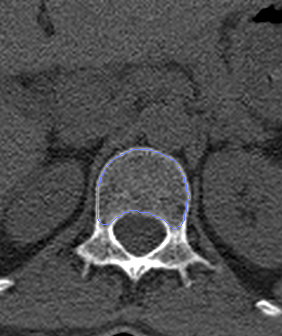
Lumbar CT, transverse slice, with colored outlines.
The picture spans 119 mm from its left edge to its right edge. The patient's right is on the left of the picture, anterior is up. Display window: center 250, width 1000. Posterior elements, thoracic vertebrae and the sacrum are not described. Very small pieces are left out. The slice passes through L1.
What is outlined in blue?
The L1 vertebral body. The cancellous bone of L1 measures about 100 HU.